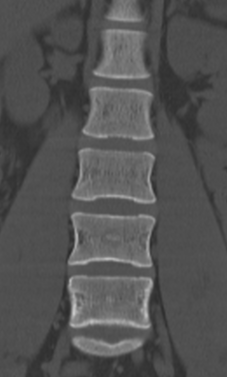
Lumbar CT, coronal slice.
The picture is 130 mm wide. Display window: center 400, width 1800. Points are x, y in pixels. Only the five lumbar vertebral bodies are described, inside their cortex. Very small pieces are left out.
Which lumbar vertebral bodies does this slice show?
L1, L2, L3, L4 and L5.
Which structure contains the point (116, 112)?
The L2 vertebral body.
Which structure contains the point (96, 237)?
The L4 vertebral body.
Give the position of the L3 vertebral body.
(101, 174).
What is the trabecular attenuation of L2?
Trabecular attenuation at L2 is about 230 HU.